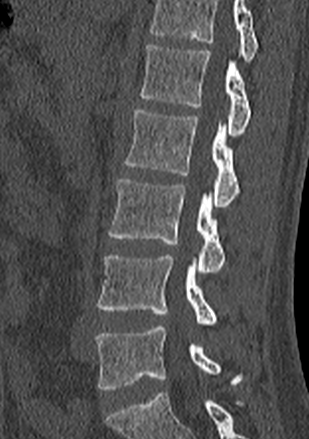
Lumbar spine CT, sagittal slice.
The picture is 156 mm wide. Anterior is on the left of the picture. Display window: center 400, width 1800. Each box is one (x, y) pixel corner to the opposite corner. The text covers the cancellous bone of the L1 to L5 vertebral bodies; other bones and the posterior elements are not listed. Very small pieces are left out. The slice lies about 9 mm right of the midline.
The slice cuts through L1, L2, L3, L4 and L5. The cancellous bone measures about 190 HU at L1, 200 HU at L2, 190 HU at L3, 180 HU at L4 and 210 HU at L5.
The body of L1 is at box (142, 47) to (207, 104).
Body of L2: box (128, 113) to (193, 172).
The body of L3 is at box (110, 181) to (183, 241).
The body of L4 is at box (99, 260) to (170, 308).
Body of L5: box (97, 329) to (164, 387).